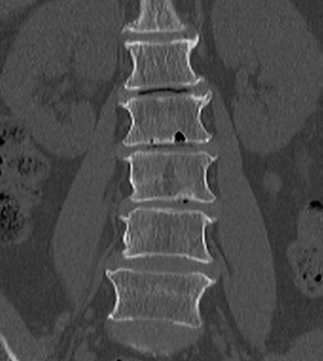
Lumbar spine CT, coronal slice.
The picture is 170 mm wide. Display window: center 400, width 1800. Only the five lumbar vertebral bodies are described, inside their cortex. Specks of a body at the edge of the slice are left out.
Findings: The slice shows the L1, L2, L3, L4 and L5 vertebral bodies. The cancellous bone measures about 120 HU at L1, 110 HU at L2, 130 HU at L3, 110 HU at L4 and 110 HU at L5.